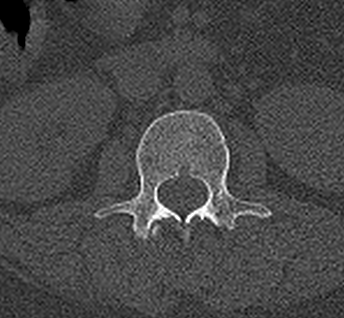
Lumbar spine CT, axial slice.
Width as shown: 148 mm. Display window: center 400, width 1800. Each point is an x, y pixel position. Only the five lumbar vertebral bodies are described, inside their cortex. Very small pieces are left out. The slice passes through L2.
Findings: The L2 vertebral body is shown. It measures about 38 mm across and 31 mm from front to back on this slice. The cancellous bone of L2 measures about 210 HU.
L2 vertebral body: (188, 137).